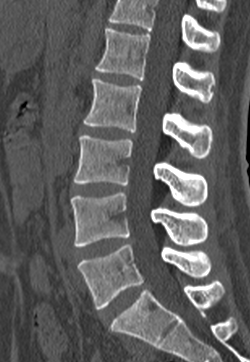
Lumbar CT, sagittal slice.
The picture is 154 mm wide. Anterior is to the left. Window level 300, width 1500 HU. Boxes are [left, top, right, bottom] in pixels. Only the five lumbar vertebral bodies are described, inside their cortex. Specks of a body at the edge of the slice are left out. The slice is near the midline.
{"body of L1": "box [97, 30, 149, 78]", "body of L2": "box [87, 79, 139, 131]", "body of L3": "box [76, 137, 129, 183]", "body of L4": "box [74, 196, 126, 246]", "body of L5": "box [79, 246, 141, 308]"}
Lumbar vertebral bodies on this slice: L1, L2, L3, L4 and L5. The angle between the upper endplate of L1 and the lower endplate of L5 is about 40°.